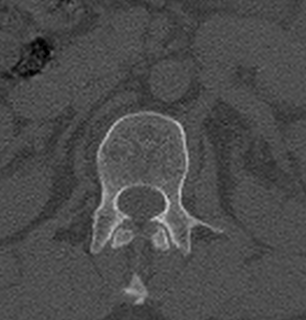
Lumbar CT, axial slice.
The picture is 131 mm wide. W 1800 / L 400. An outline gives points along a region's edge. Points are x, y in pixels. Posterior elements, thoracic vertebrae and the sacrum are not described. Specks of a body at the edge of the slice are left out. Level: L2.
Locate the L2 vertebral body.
Outline 144,114 166,118 181,129 186,172 176,200 144,183 130,184 111,198 106,194 99,164 102,146 116,123.
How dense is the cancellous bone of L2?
The cancellous bone of L2 measures about 100 HU.